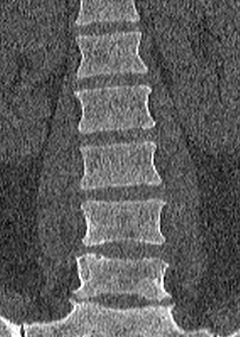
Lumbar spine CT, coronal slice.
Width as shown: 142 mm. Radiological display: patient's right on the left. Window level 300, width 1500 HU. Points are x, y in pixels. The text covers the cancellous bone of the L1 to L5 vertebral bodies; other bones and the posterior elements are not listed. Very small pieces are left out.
L1 body: (110, 53).
The L2 body is at (122, 107).
L3 body: (106, 165).
L4 body: (103, 219).
The L5 body is at (99, 276).
- Lumbar vertebral bodies on this slice: L1, L2, L3, L4 and L5.